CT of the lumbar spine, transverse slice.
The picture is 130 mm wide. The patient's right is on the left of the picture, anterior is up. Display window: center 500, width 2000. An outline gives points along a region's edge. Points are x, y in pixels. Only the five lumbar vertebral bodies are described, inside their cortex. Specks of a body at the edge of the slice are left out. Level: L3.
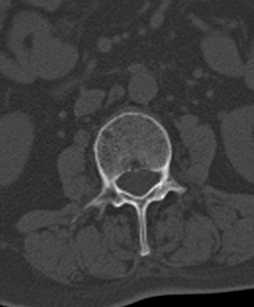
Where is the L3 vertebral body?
Outline 125,115 142,115 160,126 170,147 168,163 163,168 131,166 108,178 97,159 97,141 108,124.
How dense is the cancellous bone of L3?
Mean attenuation inside L3: about 150 HU.